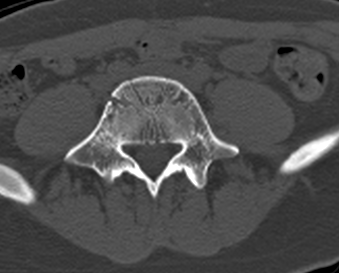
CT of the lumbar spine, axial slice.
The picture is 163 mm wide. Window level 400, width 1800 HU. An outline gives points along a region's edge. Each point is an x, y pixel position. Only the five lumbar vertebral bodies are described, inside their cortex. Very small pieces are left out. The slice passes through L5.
Findings: The L5 vertebral body is shown. The cancellous bone of L5 covers about 12.5 cm² here.
L5 vertebral body: outline 146,78 171,80 191,96 210,135 203,143 106,141 93,136 116,91.